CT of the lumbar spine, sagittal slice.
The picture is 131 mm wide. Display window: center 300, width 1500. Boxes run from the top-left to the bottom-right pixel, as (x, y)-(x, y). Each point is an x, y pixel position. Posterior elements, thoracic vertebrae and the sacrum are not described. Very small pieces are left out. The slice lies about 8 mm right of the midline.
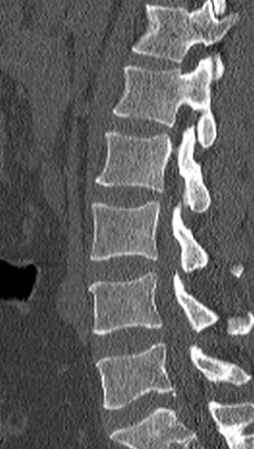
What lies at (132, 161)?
The L2 vertebral body.
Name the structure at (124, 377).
The L5 vertebral body.
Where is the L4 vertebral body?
Box (93, 274)-(160, 332).
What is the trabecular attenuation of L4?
Mean attenuation inside L4: about 240 HU.